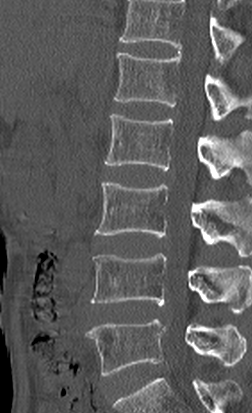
Lumbar spine CT, sagittal slice.
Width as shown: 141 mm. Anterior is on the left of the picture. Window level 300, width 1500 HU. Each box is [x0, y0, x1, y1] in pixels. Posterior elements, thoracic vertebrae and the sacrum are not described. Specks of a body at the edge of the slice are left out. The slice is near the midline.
Body of L1: box [117, 55, 177, 103].
Body of L2: box [107, 116, 171, 166].
The body of L3 is at box [99, 185, 166, 234].
Body of L4: box [94, 255, 164, 303].
Body of L5: box [92, 323, 160, 374].
- Lumbar vertebral bodies on this slice: L1, L2, L3, L4 and L5.
- Trabecular attenuation: 130 HU at L1, 120 HU at L2, 80 HU at L3, 80 HU at L4 and 100 HU at L5.
- Lordosis from the top of L1 to the bottom of L5 measures about 20°.